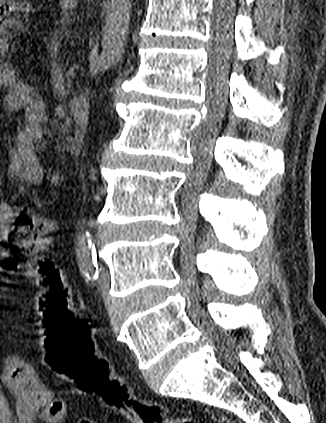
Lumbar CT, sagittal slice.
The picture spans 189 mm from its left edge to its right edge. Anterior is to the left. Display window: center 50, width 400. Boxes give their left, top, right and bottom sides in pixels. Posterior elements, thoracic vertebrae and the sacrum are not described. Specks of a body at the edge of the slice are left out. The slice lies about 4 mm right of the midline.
Position of the L1 vertebral body: box left=134, top=51, right=205, bottom=99.
The L2 vertebral body is at box left=118, top=105, right=196, bottom=161.
L3 vertebral body: box left=108, top=171, right=183, bottom=222.
The L4 vertebral body is at box left=108, top=238, right=176, bottom=295.
The L5 vertebral body is at box left=124, top=298, right=198, bottom=367.
Findings: The slice cuts through L1, L2, L3, L4 and L5. The cancellous bone measures about 160 HU at L1, 140 HU at L2, 130 HU at L3, 150 HU at L4 and 140 HU at L5. Lordosis from the top of L1 to the bottom of L5 measures about 35°. Inside its endplates, L4 is about 30 mm high at the front, 22 mm centrally and 26 mm at the back.